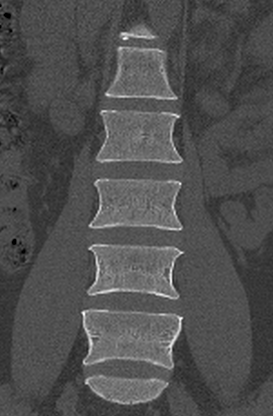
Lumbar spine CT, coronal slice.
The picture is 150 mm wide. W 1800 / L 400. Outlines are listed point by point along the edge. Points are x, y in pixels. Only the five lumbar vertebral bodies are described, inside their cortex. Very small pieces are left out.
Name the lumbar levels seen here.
L1, L2, L3, L4 and L5.
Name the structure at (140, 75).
The body of L1.
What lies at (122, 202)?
The body of L3.
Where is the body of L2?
Outline (103, 112) (173, 114) (170, 141) (179, 161) (100, 161) (108, 138).
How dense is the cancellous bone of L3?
Mean attenuation inside L3: about 250 HU.